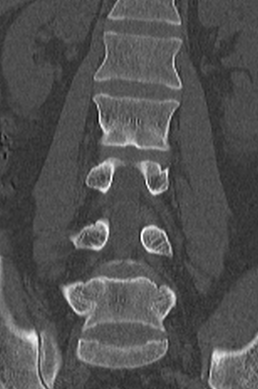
CT of the lumbar spine, coronal slice.
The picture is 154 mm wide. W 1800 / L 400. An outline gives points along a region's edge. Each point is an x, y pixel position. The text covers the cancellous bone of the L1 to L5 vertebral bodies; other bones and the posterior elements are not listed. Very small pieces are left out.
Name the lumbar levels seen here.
L1, L2, L3, L4 and L5.
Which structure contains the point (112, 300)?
The L5 body.
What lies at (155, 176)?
The L3 body.
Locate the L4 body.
Outline (90, 234) (105, 234) (106, 239) (100, 243) (92, 243) (88, 240); outline (147, 231) (162, 232) (164, 234) (164, 239) (168, 248) (149, 248) (145, 243) (146, 240) (143, 236) (143, 233).